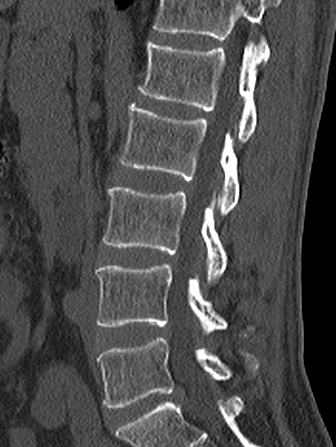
CT of the lumbar spine, sagittal slice.
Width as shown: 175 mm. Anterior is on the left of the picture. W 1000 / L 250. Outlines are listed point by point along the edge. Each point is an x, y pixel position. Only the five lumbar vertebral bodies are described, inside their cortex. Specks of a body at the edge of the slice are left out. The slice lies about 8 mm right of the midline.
The slice shows the L1, L2, L3, L4 and L5 vertebral bodies. The cancellous bone measures about 100 HU at L1, 80 HU at L2, 120 HU at L3, 100 HU at L4 and 90 HU at L5.
The body of L1 is at outline 153,45 164,45 178,53 212,53 220,50 222,58 210,110 198,103 174,101 145,93 151,69 150,47.
Body of L2: outline 130,111 173,121 205,123 194,153 191,178 155,167 123,164 132,124.
Position of the body of L3: outline 115,188 147,196 183,194 173,252 157,246 106,243.
Body of L4: outline 159,266 166,266 169,275 164,321 99,325 103,293 98,272 102,268 150,271.
The body of L5 is at outline 159,339 167,348 166,359 161,365 170,379 170,389 150,390 129,402 109,407 106,402 109,399 107,380 101,356 121,350 144,350.